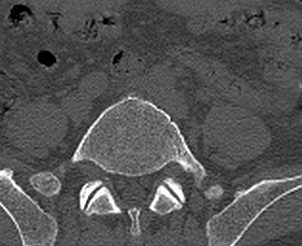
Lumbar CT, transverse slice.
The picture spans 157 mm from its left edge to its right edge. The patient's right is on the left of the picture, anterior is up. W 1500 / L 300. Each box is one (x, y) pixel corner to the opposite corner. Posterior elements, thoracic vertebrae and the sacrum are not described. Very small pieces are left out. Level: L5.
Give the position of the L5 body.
Box (78, 99) to (188, 174).
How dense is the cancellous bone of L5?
Mean attenuation inside L5: about 160 HU.